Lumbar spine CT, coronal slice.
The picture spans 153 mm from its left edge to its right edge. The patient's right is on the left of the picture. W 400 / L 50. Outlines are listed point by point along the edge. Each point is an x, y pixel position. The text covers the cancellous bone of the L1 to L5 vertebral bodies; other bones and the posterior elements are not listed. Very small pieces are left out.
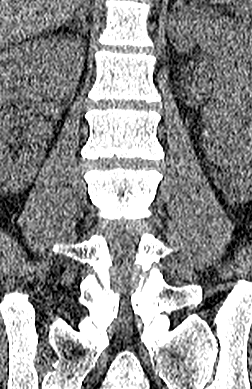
Lumbar vertebral bodies on this slice: L1, L2 and L3.
L1 body: outline 99,53 153,59 150,80 158,99 91,97 100,76.
Position of the L2 body: outline 94,111 142,111 156,115 154,136 162,155 159,158 84,156 92,136 87,115.
The L3 body is at outline 130,171 150,171 159,177 151,201 142,206 140,216 130,214 129,203 133,198 125,191 115,193 115,204 110,211 101,202 92,200 91,187 87,180 90,173.